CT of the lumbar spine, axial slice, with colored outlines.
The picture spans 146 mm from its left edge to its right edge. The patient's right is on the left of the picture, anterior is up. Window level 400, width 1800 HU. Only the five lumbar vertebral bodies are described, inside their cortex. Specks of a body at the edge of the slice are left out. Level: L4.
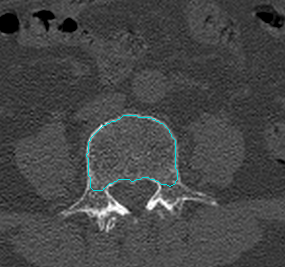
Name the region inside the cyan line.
The cancellous bone of the L4 body.